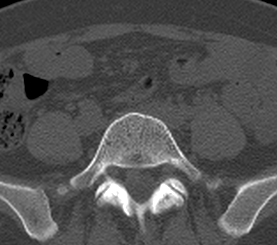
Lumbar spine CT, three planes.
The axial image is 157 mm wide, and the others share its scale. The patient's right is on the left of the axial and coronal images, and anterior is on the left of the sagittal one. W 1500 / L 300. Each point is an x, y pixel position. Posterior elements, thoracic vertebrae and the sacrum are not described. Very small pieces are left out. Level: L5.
Image 1, axial: L5 body at (135, 139).
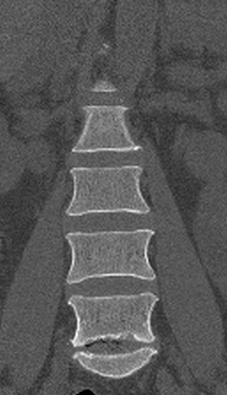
Image 2, coronal: L2 body at (105, 130); L3 body at (96, 189); L4 body at (103, 253); L5 body at (97, 317).
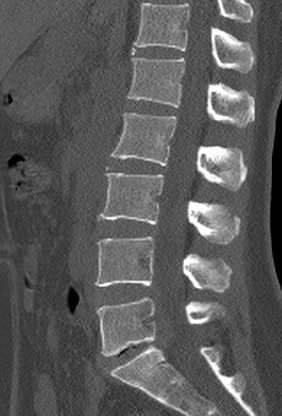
Image 3, sagittal: L1 body at (159, 80); L2 body at (145, 136); L3 body at (129, 196); L4 body at (121, 260); L5 body at (120, 324).
Summary: The cancellous bone measures about 230 HU at L1, 220 HU at L2, 220 HU at L3, 220 HU at L4 and 230 HU at L5. Lordosis from the top of L1 to the bottom of L5 measures about 25°. Heights of L3 within the cortex: about 25 mm anterior, 23 mm central, 24 mm posterior. Inside its endplates, L2 is about 24 mm high at the front, 23 mm centrally and 26 mm at the back.